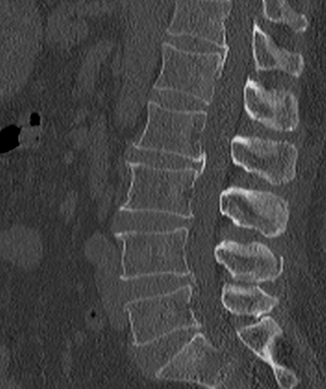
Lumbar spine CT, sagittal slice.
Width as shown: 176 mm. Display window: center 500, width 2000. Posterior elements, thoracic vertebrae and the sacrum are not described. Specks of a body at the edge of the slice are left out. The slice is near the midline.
The slice cuts through L1, L2, L3, L4 and L5. The cancellous bone measures about 100 HU at L1, 90 HU at L2, 70 HU at L3, 90 HU at L4 and 110 HU at L5. Lordosis from the top of L1 to the bottom of L5 measures about 30°.